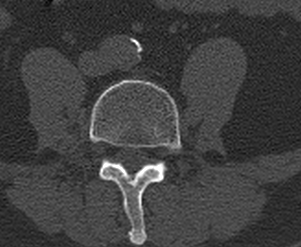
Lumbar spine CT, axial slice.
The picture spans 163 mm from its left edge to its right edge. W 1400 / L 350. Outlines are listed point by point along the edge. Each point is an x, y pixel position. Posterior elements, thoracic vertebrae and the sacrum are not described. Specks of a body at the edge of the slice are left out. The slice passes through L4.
L4 vertebral body: outline (125, 81) (152, 85) (171, 99) (178, 116) (177, 146) (133, 146) (91, 136) (99, 101).
Findings: The slice cuts through the L4 vertebral body. The cancellous bone of L4 covers about 12.9 cm² here. Trabecular attenuation at L4 is about 90 HU.